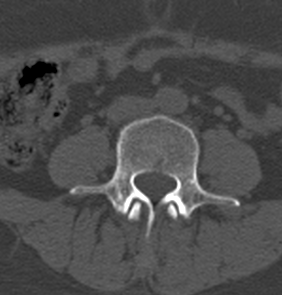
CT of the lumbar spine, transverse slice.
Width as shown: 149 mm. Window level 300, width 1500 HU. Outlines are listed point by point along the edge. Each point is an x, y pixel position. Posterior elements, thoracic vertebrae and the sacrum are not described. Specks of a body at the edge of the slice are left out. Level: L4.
Body of L4: outline (151, 119) (168, 119) (190, 131) (197, 147) (192, 179) (181, 180) (160, 167) (131, 176) (121, 174) (123, 132).
- The L4 vertebral body is shown.
- The cancellous bone of L4 covers about 10.1 cm² here.